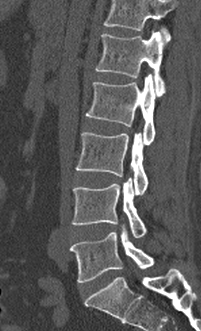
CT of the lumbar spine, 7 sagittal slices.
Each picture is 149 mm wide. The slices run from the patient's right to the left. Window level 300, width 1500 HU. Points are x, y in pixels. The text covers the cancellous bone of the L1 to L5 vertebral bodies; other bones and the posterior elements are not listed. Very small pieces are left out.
Image 1, 12 mm right of the midline: L1 body at (122, 55); L2 body at (117, 103); L3 body at (100, 153); L4 body at (93, 206); L5 body at (94, 256).
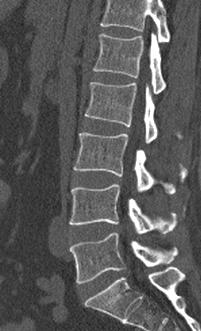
Image 2, 8 mm right of the midline: L1 body at (118, 55); L2 body at (109, 102); L3 body at (97, 152); L4 body at (89, 205); L5 body at (92, 258).
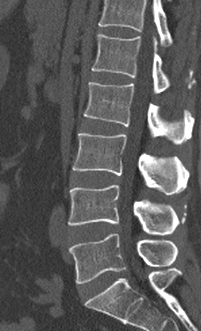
Image 3, 4 mm right of the midline: L1 body at (117, 55); L2 body at (106, 102); L3 body at (96, 153); L4 body at (89, 205); L5 body at (92, 258).
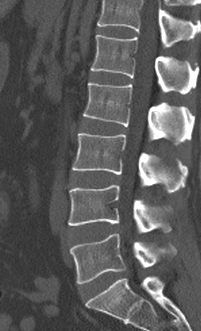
Image 4, near the midline: L1 body at (114, 55); L2 body at (106, 103); L3 body at (96, 153); L4 body at (88, 205); L5 body at (92, 258).
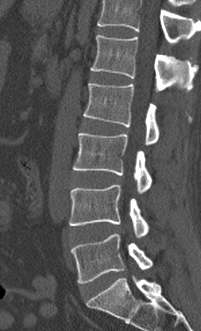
Image 5, 4 mm left of the midline: L1 body at (115, 55); L2 body at (111, 104); L3 body at (96, 153); L4 body at (88, 205); L5 body at (93, 258).
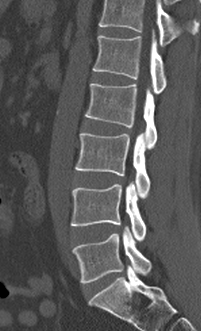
Image 6, 8 mm left of the midline: L1 body at (119, 56); L2 body at (113, 104); L3 body at (98, 153); L4 body at (91, 206); L5 body at (97, 258).
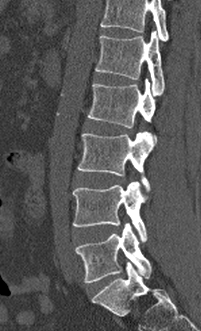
Image 7, 12 mm left of the midline: L1 body at (119, 56); L2 body at (117, 105); L3 body at (101, 153); L4 body at (93, 206); L5 body at (100, 257).
Summary: Trabecular attenuation: 160 HU at L1, 160 HU at L2, 150 HU at L3, 160 HU at L4 and 150 HU at L5. Lordosis from the top of L1 to the bottom of L5 measures about 25°. Heights of L1 within the cortex: about 26 mm anterior, 23 mm central, 26 mm posterior. Heights of L2 within the cortex: about 24 mm anterior, 24 mm central, 28 mm posterior.